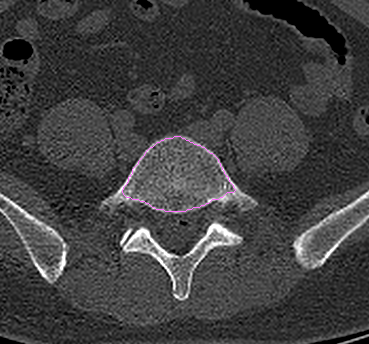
CT of the lumbar spine, axial slice, with colored outlines.
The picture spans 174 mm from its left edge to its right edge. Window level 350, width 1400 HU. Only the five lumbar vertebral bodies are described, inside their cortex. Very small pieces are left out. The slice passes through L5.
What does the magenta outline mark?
The body of L5. Mean attenuation inside L5: about 190 HU.